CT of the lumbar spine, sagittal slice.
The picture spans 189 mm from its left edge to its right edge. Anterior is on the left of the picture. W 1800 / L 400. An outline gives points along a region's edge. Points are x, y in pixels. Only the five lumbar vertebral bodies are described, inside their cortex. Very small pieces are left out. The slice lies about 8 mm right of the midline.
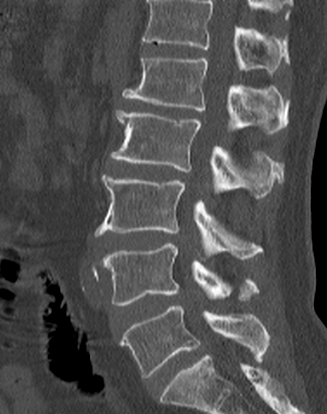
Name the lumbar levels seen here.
L1, L2, L3, L4 and L5.
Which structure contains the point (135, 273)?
The L4 vertebral body.
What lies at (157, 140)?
The L2 vertebral body.
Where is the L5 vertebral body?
Outline (174, 307) (180, 308) (183, 327) (197, 345) (174, 351) (145, 376) (127, 334) (138, 323) (159, 318).
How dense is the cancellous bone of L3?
The cancellous bone of L3 measures about 140 HU.